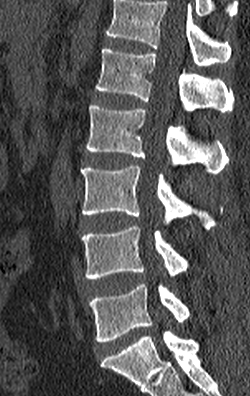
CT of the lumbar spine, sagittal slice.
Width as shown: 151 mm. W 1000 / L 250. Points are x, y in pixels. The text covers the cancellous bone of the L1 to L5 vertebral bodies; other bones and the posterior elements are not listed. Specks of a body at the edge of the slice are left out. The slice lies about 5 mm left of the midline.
{"L1 vertebral body": "(123, 72)", "L2 vertebral body": "(111, 131)", "L3 vertebral body": "(106, 191)", "L4 vertebral body": "(108, 253)", "L5 vertebral body": "(115, 315)"}
The slice shows the L1, L2, L3, L4 and L5 vertebral bodies. Trabecular attenuation: 230 HU at L1, 240 HU at L2, 240 HU at L3, 240 HU at L4 and 250 HU at L5. Lordosis from the top of L1 to the bottom of L5 measures about 20°. Inside its endplates, L4 is about 25 mm high at the front, 22 mm centrally and 26 mm at the back.